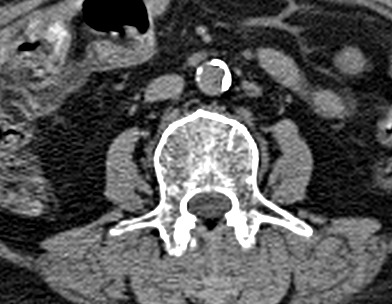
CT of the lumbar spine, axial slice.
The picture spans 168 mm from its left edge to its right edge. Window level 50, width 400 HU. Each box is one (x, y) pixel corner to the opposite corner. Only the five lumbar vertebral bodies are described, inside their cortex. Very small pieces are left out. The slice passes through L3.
The L3 vertebral body is shown. The cancellous bone of L3 covers about 11.5 cm² here. Mean attenuation inside L3: about 120 HU.
Body of L3: box (158, 117) to (255, 202).